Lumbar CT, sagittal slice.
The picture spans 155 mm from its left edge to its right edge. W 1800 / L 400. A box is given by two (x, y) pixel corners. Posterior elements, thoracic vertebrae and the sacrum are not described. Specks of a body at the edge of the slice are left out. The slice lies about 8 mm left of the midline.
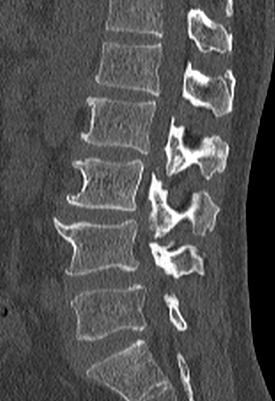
The slice cuts through L1, L2, L3, L4 and L5. Trabecular attenuation: 170 HU at L1, 170 HU at L2, 190 HU at L3, 150 HU at L4 and 160 HU at L5.
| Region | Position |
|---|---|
| body of L1 | box (99, 44)-(159, 92) |
| body of L2 | box (87, 101)-(154, 152) |
| body of L3 | box (74, 159)-(142, 209) |
| body of L4 | box (67, 222)-(136, 275) |
| body of L5 | box (73, 288)-(145, 338) |